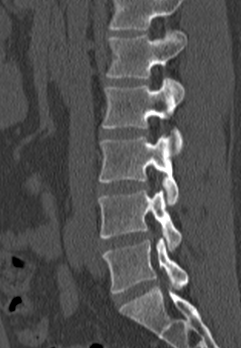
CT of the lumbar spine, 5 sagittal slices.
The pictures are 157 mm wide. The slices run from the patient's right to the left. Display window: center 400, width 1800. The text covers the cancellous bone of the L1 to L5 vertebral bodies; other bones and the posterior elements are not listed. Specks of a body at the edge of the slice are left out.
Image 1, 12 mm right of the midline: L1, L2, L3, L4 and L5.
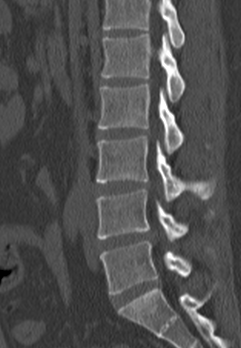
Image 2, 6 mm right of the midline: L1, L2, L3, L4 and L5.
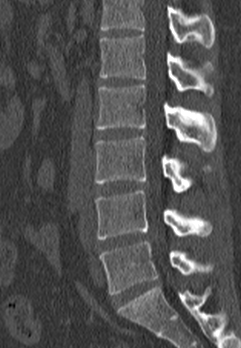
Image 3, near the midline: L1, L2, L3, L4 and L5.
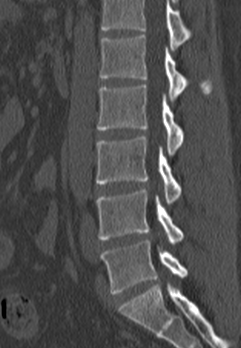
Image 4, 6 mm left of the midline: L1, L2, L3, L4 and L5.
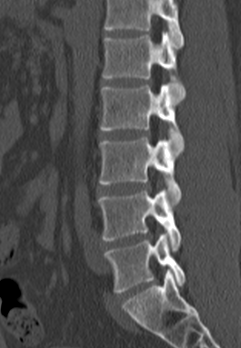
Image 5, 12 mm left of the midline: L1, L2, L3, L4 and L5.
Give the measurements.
- Trabecular attenuation: 200 HU at L1, 200 HU at L2, 190 HU at L3, 180 HU at L4 and 190 HU at L5.
- The angle between the upper endplate of L1 and the lower endplate of L5 is about 15°.
- Inside its endplates, L1 is about 24 mm high at the front, 24 mm centrally and 28 mm at the back.
- Heights of L4 within the cortex: about 22 mm anterior, 22 mm central, 26 mm posterior.